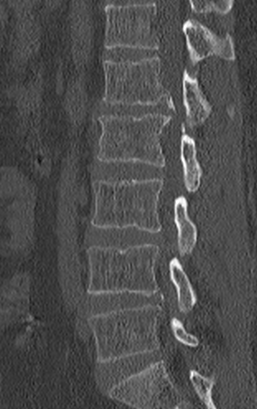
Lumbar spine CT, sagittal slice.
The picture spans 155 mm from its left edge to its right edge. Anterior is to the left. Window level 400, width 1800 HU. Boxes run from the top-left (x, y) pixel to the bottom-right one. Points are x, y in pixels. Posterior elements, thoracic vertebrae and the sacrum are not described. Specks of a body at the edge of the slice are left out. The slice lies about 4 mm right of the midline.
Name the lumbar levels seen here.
L1, L2, L3, L4 and L5.
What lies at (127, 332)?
The L5 body.
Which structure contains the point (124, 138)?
The L2 body.
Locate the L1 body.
Box (105, 57) to (168, 104).
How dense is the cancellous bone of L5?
The cancellous bone of L5 measures about 100 HU.
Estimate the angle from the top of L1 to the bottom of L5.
The angle from the top of L1 to the bottom of L5 measures less than 10°.